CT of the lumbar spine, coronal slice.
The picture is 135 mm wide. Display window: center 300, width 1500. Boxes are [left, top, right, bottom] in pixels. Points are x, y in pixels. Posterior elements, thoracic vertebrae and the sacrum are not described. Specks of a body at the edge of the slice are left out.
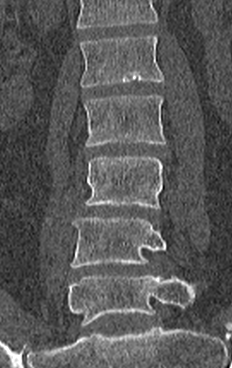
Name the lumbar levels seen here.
L1, L2, L3, L4 and L5.
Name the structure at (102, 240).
The body of L4.
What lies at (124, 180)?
The body of L3.
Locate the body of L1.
Box [82, 37, 161, 87].
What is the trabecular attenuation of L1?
The cancellous bone of L1 measures about 160 HU.